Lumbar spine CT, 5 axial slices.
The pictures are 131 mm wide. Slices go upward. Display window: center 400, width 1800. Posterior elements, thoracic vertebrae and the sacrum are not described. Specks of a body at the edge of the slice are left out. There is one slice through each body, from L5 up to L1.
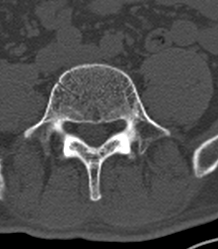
Image 1, axial: L5, about 120 HU.
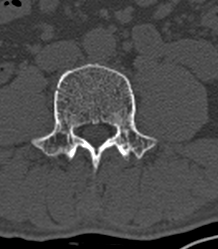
Image 2, axial: L4, about 120 HU.
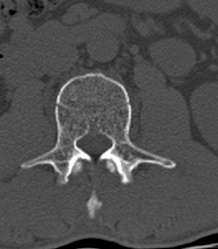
Image 3, axial: L3, about 120 HU.
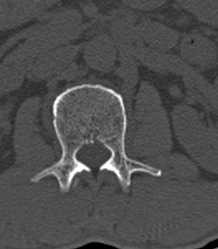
Image 4, axial: L2, about 130 HU.
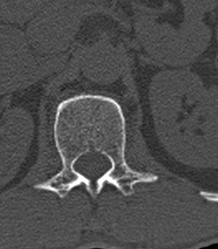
Image 5, axial: L1, about 140 HU.
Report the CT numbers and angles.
- The cancellous bone measures about 130 HU at L1, 140 HU at L2, 130 HU at L3, 120 HU at L4 and 120 HU at L5.